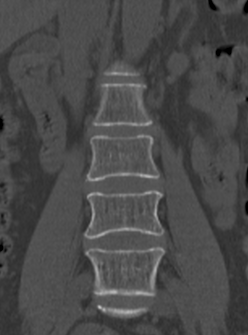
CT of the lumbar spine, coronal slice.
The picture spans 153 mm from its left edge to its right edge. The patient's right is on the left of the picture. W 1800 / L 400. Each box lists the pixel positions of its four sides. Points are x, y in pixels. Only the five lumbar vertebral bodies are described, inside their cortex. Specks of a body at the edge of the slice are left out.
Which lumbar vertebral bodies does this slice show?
L1, L2, L3, L4 and L5.
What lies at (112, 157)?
The body of L3.
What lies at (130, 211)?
The body of L4.
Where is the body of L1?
Box left=113, top=67, right=126, bottom=74.
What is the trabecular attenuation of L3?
Mean attenuation inside L3: about 90 HU.